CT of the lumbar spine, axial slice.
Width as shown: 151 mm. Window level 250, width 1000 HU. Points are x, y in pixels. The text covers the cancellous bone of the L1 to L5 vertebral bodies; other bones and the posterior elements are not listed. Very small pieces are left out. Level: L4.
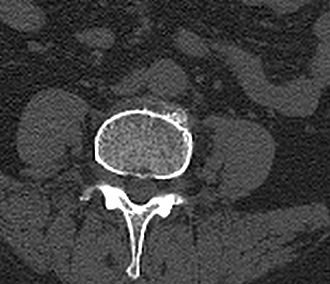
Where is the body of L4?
(135, 142).
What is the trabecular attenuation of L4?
Mean attenuation inside L4: about 190 HU.